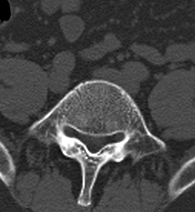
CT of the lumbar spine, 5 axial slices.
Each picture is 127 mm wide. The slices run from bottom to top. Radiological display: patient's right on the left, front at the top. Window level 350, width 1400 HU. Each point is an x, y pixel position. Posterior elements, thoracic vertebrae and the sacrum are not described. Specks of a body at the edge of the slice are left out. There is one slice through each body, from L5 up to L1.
Image 1, axial: body of L5 at (97, 108).
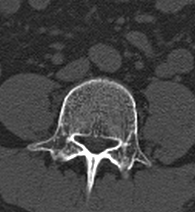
Image 2, axial: body of L4 at (101, 108).
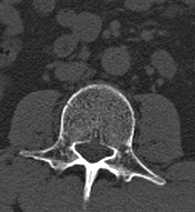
Image 3, axial: body of L3 at (99, 111).
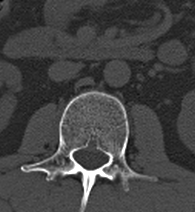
Image 4, axial: body of L2 at (94, 116).
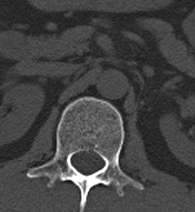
Image 5, axial: body of L1 at (88, 123).
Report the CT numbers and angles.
The cancellous bone measures about 150 HU at L1, 150 HU at L2, 140 HU at L3, 140 HU at L4 and 150 HU at L5.